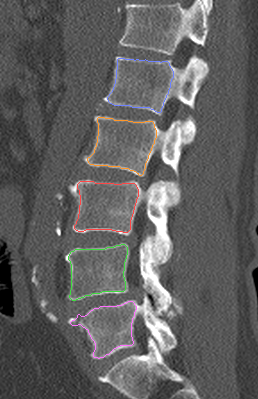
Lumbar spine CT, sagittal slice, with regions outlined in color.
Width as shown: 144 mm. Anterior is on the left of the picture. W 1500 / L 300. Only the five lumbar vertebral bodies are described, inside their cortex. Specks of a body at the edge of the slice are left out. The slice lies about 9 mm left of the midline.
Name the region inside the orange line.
The cancellous bone of the body of L2. The cancellous bone of L2 measures about 170 HU.
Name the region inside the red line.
The cancellous bone of the body of L3.
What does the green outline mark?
The body of L4. Trabecular attenuation at L4 is about 200 HU.
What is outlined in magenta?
The cancellous bone of the body of L5.
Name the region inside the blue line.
The body of L1. Trabecular attenuation at L1 is about 150 HU.